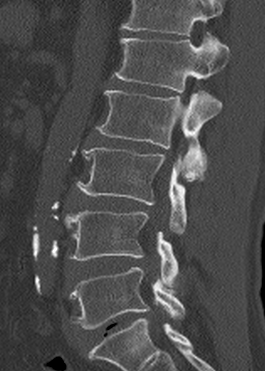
Lumbar CT, sagittal slice.
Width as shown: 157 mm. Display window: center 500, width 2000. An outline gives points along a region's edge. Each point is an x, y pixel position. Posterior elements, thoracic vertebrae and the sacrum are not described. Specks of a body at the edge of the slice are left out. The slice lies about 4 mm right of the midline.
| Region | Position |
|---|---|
| L1 body | outline 124,40 188,42 193,52 183,79 183,89 179,91 168,86 144,84 120,77 119,72 126,62 127,48 |
| L2 body | outline 109,92 153,99 177,97 168,129 168,146 104,134 100,128 109,121 112,110 |
| L3 body | outline 94,149 160,156 149,182 151,203 126,195 88,193 84,186 94,178 95,162 87,153 |
| L4 body | outline 86,212 144,214 143,225 130,236 141,255 118,252 77,259 81,243 79,218 |
| L5 body | outline 135,269 141,271 136,293 146,309 121,311 85,329 81,319 86,311 76,287 97,277 121,276 |
Lumbar vertebral bodies on this slice: L1, L2, L3, L4 and L5. The angle between the upper endplate of L1 and the lower endplate of L5 is about 20°.